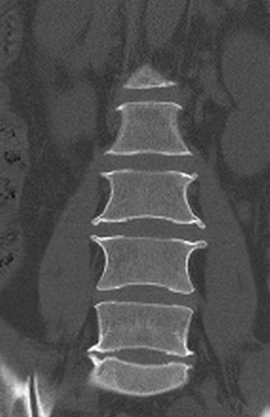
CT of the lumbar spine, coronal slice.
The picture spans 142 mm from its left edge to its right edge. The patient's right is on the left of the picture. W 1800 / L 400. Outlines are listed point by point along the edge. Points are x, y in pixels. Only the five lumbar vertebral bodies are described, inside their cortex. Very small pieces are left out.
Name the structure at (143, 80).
The L1 body.
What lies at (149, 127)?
The L2 body.
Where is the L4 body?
Outline 101,239 155,239 194,243 186,257 186,276 192,290 184,292 162,283 123,283 101,289 99,285 108,266 108,257.
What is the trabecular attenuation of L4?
The cancellous bone of L4 measures about 200 HU.